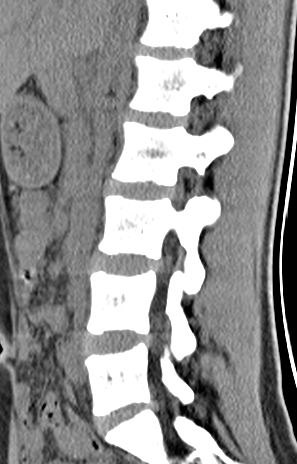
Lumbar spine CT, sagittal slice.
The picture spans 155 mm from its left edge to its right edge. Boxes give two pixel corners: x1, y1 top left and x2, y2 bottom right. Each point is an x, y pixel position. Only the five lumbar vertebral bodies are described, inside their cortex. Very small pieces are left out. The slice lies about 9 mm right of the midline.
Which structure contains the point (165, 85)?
The L1 body.
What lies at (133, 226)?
The L3 body.
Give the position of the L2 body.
Box x1=115 y1=125 x2=185 y2=182.